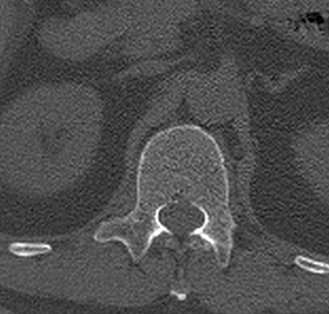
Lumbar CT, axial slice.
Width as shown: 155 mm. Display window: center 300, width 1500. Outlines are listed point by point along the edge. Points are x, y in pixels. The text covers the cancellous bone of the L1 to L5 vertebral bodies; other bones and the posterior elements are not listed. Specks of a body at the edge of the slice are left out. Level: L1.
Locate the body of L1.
Outline 174,129 198,129 217,147 226,176 224,218 210,218 182,196 167,201 153,216 136,212 146,149.
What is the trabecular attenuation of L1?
Trabecular attenuation at L1 is about 120 HU.